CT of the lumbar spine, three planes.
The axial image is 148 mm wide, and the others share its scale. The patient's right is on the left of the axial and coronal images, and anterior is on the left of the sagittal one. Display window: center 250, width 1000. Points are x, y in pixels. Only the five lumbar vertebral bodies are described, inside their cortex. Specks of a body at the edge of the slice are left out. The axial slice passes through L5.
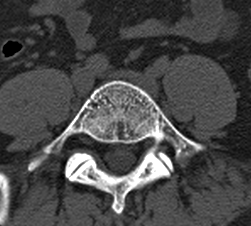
Image 1, axial: body of L5 at (117, 112).
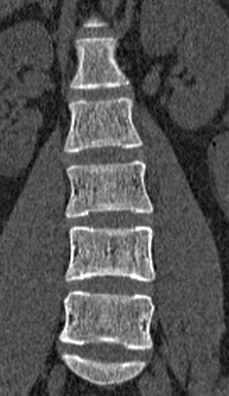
Image 2, coronal: body of L1 at (96, 71); body of L2 at (95, 123); body of L3 at (95, 186); body of L4 at (90, 246); body of L5 at (92, 317).
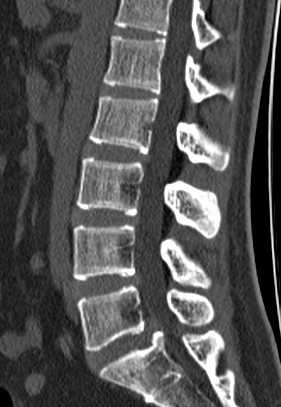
Image 3, sagittal: body of L1 at (135, 63); body of L2 at (118, 123); body of L3 at (101, 187); body of L4 at (94, 245); body of L5 at (105, 316).
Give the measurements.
Summary: Trabecular attenuation: 200 HU at L1, 220 HU at L2, 220 HU at L3, 230 HU at L4 and 210 HU at L5. The angle between the upper endplate of L1 and the lower endplate of L5 is about 30°. Heights of L5 within the cortex: about 30 mm anterior, 21 mm central, 24 mm posterior. Heights of L2 within the cortex: about 27 mm anterior, 25 mm central, 28 mm posterior.